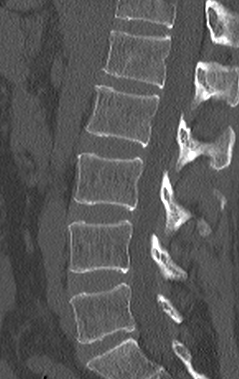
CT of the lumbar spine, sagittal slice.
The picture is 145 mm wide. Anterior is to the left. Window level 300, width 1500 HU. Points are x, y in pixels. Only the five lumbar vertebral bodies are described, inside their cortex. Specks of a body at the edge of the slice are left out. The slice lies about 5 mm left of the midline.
- Lumbar vertebral bodies on this slice: L1, L2, L3, L4 and L5.
- The cancellous bone measures about 110 HU at L1, 110 HU at L2, 100 HU at L3, 80 HU at L4 and 90 HU at L5.
- Inside its endplates, L2 is about 29 mm high at the front, 25 mm centrally and 29 mm at the back.
L1 vertebral body: (140, 57).
L2 vertebral body: (120, 114).
The L3 vertebral body is at (102, 180).
The L4 vertebral body is at (93, 246).
L5 vertebral body: (97, 313).